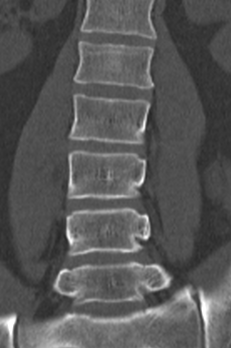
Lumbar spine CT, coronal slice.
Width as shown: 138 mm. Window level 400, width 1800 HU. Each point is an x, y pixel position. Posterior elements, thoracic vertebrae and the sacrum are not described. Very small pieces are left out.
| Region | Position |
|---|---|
| L1 body | (125, 65) |
| L2 body | (119, 120) |
| L3 body | (91, 174) |
| L4 body | (113, 230) |
| L5 body | (110, 283) |
Lumbar vertebral bodies on this slice: L1, L2, L3, L4 and L5. The cancellous bone measures about 220 HU at L1, 170 HU at L2, 190 HU at L3, 170 HU at L4 and 140 HU at L5.